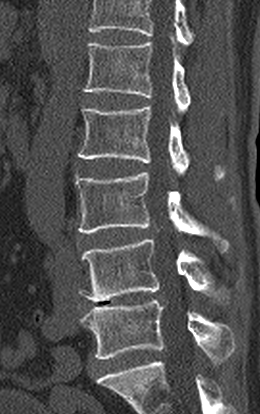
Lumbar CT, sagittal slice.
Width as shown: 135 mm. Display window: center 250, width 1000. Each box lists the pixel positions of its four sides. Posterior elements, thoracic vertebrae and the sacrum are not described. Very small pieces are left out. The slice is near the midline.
- The slice cuts through L1, L2, L3, L4 and L5.
- Trabecular attenuation: 130 HU at L1, 120 HU at L2, 100 HU at L3, 130 HU at L4 and 140 HU at L5.
- The angle between the upper endplate of L1 and the lower endplate of L5 is about 10°.
The body of L1 is at box left=88, top=46, right=150, bottom=95.
Body of L2: box left=82, top=110, right=148, bottom=159.
The body of L3 is at box left=78, top=176, right=146, bottom=232.
Position of the body of L4: box left=86, top=241, right=155, bottom=299.
Position of the body of L5: box left=86, top=303, right=161, bottom=357.